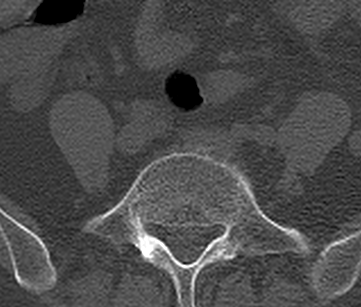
Lumbar CT, axial slice.
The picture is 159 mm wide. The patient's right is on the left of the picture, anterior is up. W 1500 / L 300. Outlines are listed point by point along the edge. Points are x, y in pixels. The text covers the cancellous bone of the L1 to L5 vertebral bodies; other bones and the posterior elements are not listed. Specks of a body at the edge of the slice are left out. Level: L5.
The L5 vertebral body is shown. It measures about 60 mm across and 30 mm from front to back on this slice. Mean attenuation inside L5: about 100 HU.
Body of L5: outline (179, 155) (201, 156) (232, 169) (257, 218) (241, 226) (168, 225) (121, 211) (152, 164).